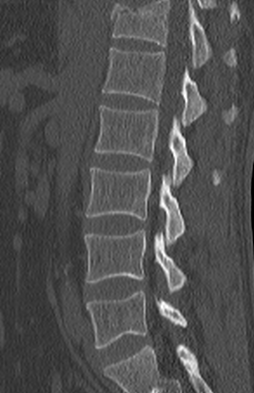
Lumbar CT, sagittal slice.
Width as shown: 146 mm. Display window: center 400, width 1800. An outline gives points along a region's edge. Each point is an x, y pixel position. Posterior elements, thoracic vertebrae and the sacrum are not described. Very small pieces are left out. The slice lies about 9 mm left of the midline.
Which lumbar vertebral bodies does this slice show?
L1, L2, L3, L4 and L5.
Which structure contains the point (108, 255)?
The body of L4.
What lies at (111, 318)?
The body of L5.
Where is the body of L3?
Outline (94, 169) (103, 173) (147, 172) (145, 218) (122, 212) (89, 216).
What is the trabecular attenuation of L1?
Mean attenuation inside L1: about 130 HU.